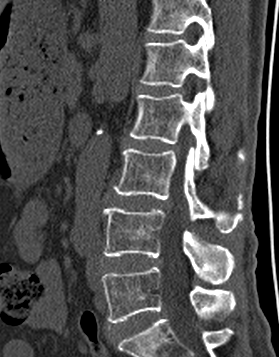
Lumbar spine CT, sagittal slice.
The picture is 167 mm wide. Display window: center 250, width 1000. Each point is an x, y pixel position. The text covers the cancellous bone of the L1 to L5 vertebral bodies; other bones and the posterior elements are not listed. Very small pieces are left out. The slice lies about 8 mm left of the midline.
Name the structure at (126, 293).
The L5 vertebral body.
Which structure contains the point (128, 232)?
The L4 vertebral body.
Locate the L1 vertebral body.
(169, 61).
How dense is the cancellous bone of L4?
The cancellous bone of L4 measures about 150 HU.